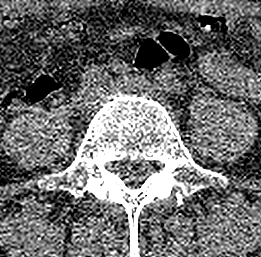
Lumbar CT, transverse slice.
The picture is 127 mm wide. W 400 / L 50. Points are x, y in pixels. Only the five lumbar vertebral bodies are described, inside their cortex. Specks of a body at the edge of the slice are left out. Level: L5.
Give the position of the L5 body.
(128, 126).
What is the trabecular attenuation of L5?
Trabecular attenuation at L5 is about 180 HU.